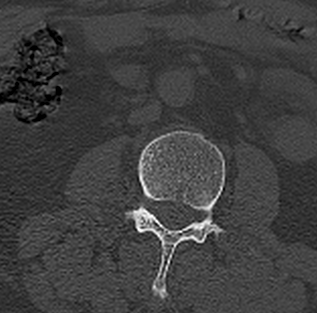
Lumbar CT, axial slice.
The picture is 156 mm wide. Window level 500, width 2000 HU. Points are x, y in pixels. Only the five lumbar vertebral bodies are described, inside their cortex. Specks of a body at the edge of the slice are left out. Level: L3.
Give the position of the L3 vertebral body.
(182, 165).
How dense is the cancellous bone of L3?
Mean attenuation inside L3: about 180 HU.